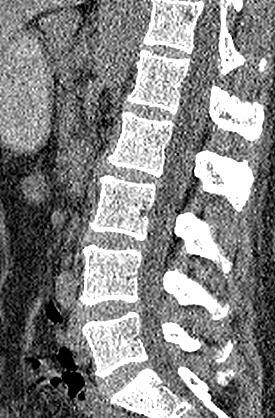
Lumbar spine CT, sagittal slice.
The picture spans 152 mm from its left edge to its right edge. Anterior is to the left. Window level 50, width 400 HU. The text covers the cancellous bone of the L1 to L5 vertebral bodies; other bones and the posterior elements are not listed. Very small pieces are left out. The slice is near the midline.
Lumbar vertebral bodies on this slice: L1, L2, L3, L4 and L5. Trabecular attenuation: 160 HU at L1, 200 HU at L2, 160 HU at L3, 170 HU at L4 and 190 HU at L5. The angle between the upper endplate of L1 and the lower endplate of L5 is about 35°.